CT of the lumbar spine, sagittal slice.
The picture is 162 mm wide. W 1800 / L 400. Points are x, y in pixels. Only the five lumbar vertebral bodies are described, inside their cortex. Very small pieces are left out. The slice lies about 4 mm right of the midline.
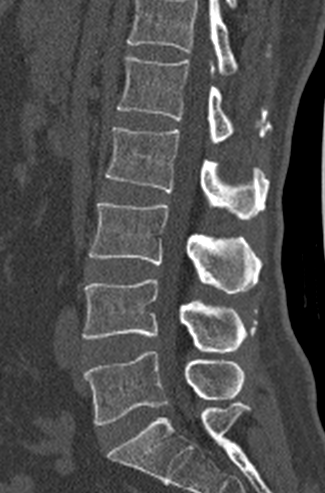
Position of the L1 vertebral body: (156, 88).
L2 vertebral body: (144, 158).
Position of the L3 vertebral body: (124, 232).
Position of the L4 vertebral body: (113, 309).
The L5 vertebral body is at (117, 387).
- The slice cuts through L1, L2, L3, L4 and L5.
- Trabecular attenuation: 170 HU at L1, 170 HU at L2, 170 HU at L3, 160 HU at L4 and 160 HU at L5.
- The angle between the upper endplate of L1 and the lower endplate of L5 is about 25°.